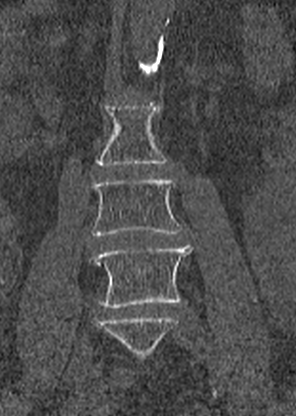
Lumbar CT, coronal slice.
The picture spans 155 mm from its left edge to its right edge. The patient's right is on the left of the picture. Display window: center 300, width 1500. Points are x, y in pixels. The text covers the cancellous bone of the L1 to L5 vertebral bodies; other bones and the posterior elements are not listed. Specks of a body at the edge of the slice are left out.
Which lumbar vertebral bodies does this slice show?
L2, L3, L4 and L5.
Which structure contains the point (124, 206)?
The L3 vertebral body.
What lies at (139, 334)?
The L5 vertebral body.
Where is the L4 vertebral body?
(136, 275).
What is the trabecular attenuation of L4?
Trabecular attenuation at L4 is about 60 HU.